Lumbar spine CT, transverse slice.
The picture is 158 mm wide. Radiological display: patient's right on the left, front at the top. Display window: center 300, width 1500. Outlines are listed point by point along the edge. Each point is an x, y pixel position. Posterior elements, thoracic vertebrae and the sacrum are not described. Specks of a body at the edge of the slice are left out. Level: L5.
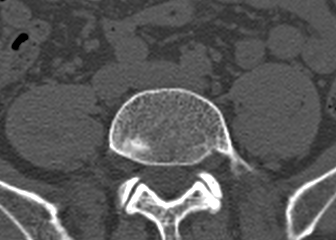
Body of L5: outline 169,91 209,103 220,115 229,148 217,148 185,163 158,163 114,148 114,123 126,105 140,95, except outline 135,140 147,143 147,148 139,151 132,146 132,142.
The slice cuts through the L5 vertebral body. Cross-sectional area of the cancellous bone of L5: about 13.8 cm². Mean attenuation inside L5: about 130 HU.